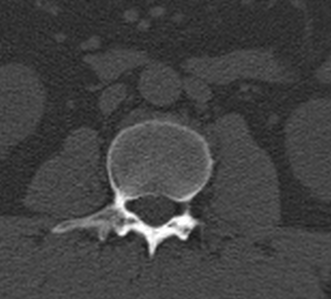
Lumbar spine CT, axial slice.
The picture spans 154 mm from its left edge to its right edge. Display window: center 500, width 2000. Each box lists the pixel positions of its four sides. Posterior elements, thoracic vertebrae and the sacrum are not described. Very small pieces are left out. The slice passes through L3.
- The L3 vertebral body is shown.
- Here it is about 46 mm across and 35 mm from front to back.
L3 vertebral body: box left=109, top=124, right=208, bottom=199.